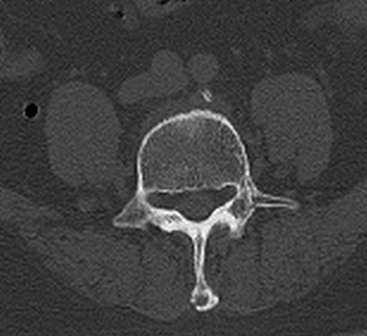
Lumbar spine CT, transverse slice.
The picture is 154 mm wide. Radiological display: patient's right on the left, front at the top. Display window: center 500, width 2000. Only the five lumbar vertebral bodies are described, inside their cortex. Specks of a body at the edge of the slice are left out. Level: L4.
The L4 vertebral body is shown. Here it is about 45 mm across and 32 mm from front to back.